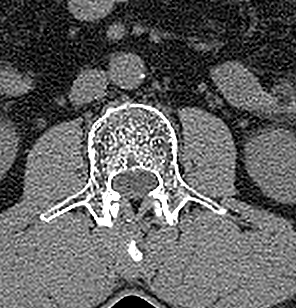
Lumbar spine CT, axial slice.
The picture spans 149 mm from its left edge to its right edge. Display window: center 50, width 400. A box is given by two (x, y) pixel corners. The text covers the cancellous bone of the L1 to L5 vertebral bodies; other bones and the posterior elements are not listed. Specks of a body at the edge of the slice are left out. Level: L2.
The L2 body is at box (91, 106)-(176, 183).
The L2 vertebral body is shown. Here it is about 43 mm across and 39 mm from front to back.